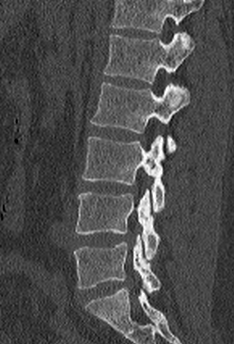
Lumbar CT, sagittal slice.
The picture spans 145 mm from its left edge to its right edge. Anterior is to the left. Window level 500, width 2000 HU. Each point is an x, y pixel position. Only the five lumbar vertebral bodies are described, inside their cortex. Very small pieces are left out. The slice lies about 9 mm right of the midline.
Body of L1: (138, 57).
Position of the body of L2: (128, 108).
Position of the body of L3: (108, 160).
Position of the body of L4: (98, 211).
Position of the body of L5: (94, 265).
Lumbar vertebral bodies on this slice: L1, L2, L3, L4 and L5. The cancellous bone measures about 220 HU at L1, 230 HU at L2, 220 HU at L3, 210 HU at L4 and 220 HU at L5.